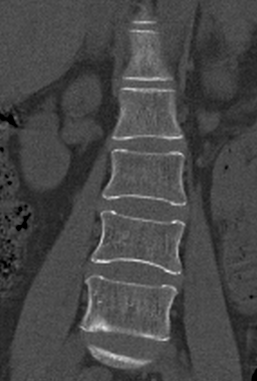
Lumbar spine CT, coronal slice.
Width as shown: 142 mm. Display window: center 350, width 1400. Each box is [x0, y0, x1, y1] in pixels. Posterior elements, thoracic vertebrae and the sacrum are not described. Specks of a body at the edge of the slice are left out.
The body of L1 is at box [129, 32, 162, 79].
The body of L2 is at box [116, 90, 180, 138].
Position of the body of L3: box [105, 152, 184, 204].
The body of L4 is at box [94, 212, 182, 272].
Body of L5: box [84, 277, 174, 339].
Findings: Lumbar vertebral bodies on this slice: L1, L2, L3, L4 and L5.